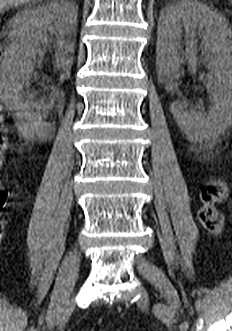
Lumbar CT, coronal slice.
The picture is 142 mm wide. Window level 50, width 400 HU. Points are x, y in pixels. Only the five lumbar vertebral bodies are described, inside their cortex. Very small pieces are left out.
Findings: The slice shows the L1, L2, L3, L4 and L5 vertebral bodies.
Body of L1: (108, 56).
Body of L2: (105, 108).
Position of the body of L3: (103, 159).
The body of L4 is at (107, 214).
The body of L5 is at (111, 262).